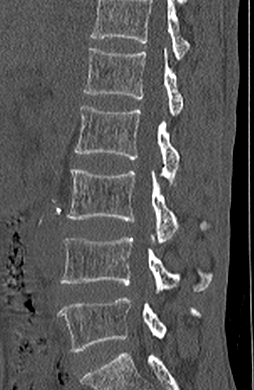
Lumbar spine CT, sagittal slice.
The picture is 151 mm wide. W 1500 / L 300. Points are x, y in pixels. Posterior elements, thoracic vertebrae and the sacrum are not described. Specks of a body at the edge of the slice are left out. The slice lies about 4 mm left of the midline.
- The slice cuts through L1, L2, L3, L4 and L5.
- The cancellous bone measures about 100 HU at L1, 110 HU at L2, 80 HU at L3, 80 HU at L4 and 90 HU at L5.
- The angle between the upper endplate of L1 and the lower endplate of L5 is about 20°.
Position of the body of L1: (110, 73).
Position of the body of L2: (102, 132).
The body of L3 is at (93, 195).
Position of the body of L4: (86, 260).
Position of the body of L5: (88, 323).